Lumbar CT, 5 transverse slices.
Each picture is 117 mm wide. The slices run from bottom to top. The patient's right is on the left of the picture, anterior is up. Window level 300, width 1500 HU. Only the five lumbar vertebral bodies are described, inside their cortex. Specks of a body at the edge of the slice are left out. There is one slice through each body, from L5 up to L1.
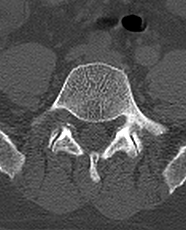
Image 1, axial: L5, about 180 HU.
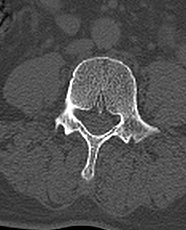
Image 2, axial: L4, about 180 HU.
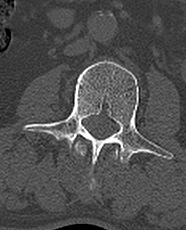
Image 3, axial: L3, about 170 HU.
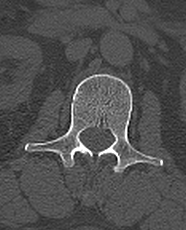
Image 4, axial: L2, about 180 HU.
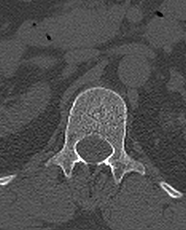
Image 5, axial: L1, about 190 HU.
Trabecular attenuation: 190 HU at L1, 190 HU at L2, 180 HU at L3, 180 HU at L4 and 190 HU at L5.